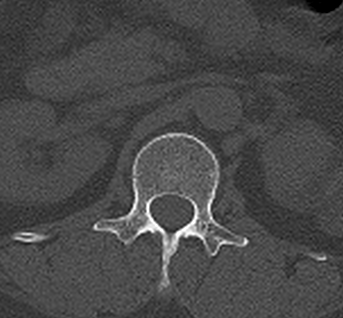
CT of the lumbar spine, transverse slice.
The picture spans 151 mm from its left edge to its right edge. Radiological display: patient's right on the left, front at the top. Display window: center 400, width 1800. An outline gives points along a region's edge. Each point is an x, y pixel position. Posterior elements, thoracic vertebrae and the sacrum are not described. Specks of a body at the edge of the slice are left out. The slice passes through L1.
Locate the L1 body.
Outline (167, 135) (196, 139) (215, 158) (218, 182) (205, 209) (179, 193) (162, 193) (138, 203) (135, 162) (146, 147).
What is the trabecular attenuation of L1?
Mean attenuation inside L1: about 160 HU.